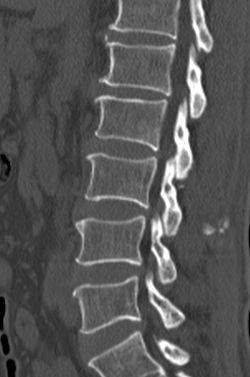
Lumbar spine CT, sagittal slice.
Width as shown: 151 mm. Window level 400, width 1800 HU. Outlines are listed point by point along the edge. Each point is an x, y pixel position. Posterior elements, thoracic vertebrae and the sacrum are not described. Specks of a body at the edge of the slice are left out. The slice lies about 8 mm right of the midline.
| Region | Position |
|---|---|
| body of L1 | outline 113,44 134,47 172,46 167,72 169,91 166,93 151,86 108,82 114,71 |
| body of L2 | outline 106,98 138,104 163,102 156,147 140,140 99,137 105,110 102,101 |
| body of L3 | outline 93,155 128,162 153,160 154,168 147,188 147,204 123,196 100,196 89,199 88,192 94,177 94,162 91,160 |
| body of L4 | outline 88,219 109,223 127,223 142,219 142,232 137,243 139,261 105,259 81,263 80,257 84,249 83,229 |
| body of L5 | outline 132,279 135,279 134,303 137,316 121,315 91,332 84,332 84,308 78,294 79,289 90,286 116,286 |
The slice shows the L1, L2, L3, L4 and L5 vertebral bodies.